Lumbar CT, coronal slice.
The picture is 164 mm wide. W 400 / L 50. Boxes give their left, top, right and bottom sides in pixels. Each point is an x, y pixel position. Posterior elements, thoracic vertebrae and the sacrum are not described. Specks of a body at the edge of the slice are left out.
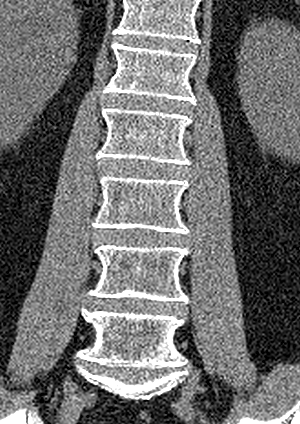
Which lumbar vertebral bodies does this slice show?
L1, L2, L3, L4 and L5.
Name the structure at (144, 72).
The L1 vertebral body.
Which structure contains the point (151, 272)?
The L4 vertebral body.
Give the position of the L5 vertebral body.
Box left=84, top=314, right=183, bottom=365.
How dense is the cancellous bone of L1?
Mean attenuation inside L1: about 100 HU.